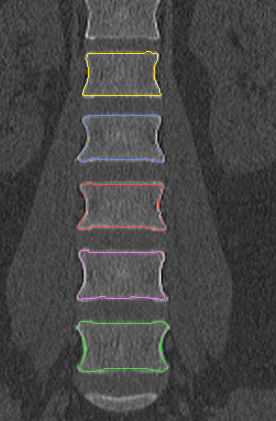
Lumbar spine CT, coronal slice, with colored outlines.
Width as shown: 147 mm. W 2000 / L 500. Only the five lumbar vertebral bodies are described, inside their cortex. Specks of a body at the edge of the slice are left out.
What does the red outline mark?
The cancellous bone of the L3 vertebral body.
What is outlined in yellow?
The L1 vertebral body. Trabecular attenuation at L1 is about 220 HU.
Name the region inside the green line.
The L5 vertebral body. The cancellous bone of L5 measures about 190 HU.
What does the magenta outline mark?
The L4 vertebral body.
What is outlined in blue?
The cancellous bone of the L2 vertebral body. Trabecular attenuation at L2 is about 210 HU.